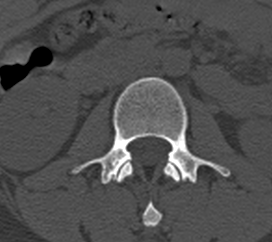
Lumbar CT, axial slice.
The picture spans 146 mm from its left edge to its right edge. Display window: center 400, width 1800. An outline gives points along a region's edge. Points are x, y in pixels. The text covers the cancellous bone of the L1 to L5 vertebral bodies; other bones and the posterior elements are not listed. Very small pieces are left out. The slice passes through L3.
- The L3 vertebral body is shown.
- It measures about 36 mm across and 33 mm from front to back on this slice.
- Trabecular attenuation at L3 is about 250 HU.
Body of L3: outline 149,79 172,87 182,104 184,127 178,142 160,134 138,134 129,139 118,134 117,107 124,93.